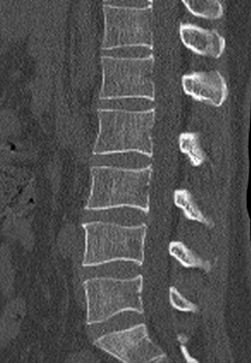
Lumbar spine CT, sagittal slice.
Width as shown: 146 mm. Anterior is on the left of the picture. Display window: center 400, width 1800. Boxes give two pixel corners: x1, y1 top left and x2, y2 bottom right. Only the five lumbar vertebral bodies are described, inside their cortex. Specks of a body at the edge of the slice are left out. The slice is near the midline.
Position of the L1 body: box x1=101 y1=58 x2=153 y2=99.
Position of the L2 body: box x1=94 y1=110 x2=153 y2=154.
The L3 body is at box x1=87 y1=168 x2=149 y2=209.
Position of the L4 body: box x1=84 y1=225 x2=145 y2=266.
Position of the L5 body: box x1=85 y1=278 x2=141 y2=323.
The slice shows the L1, L2, L3, L4 and L5 vertebral bodies. The cancellous bone measures about 170 HU at L1, 190 HU at L2, 190 HU at L3, 190 HU at L4 and 230 HU at L5. Heights of L3 within the cortex: about 24 mm anterior, 20 mm central, 23 mm posterior.